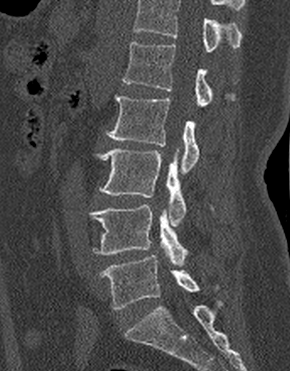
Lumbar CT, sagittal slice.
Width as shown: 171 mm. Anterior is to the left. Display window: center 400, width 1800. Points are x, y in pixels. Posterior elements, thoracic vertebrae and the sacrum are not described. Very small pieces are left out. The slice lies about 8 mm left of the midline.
Lumbar vertebral bodies on this slice: L1, L2, L3, L4 and L5. Trabecular attenuation: 140 HU at L1, 140 HU at L2, 180 HU at L3, 140 HU at L4 and 150 HU at L5.
Body of L1: (150, 65).
Body of L2: (140, 120).
The body of L3 is at (135, 172).
Body of L4: (124, 229).
Body of L5: (131, 281).